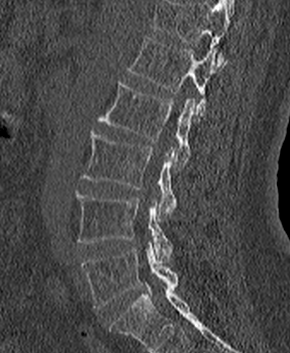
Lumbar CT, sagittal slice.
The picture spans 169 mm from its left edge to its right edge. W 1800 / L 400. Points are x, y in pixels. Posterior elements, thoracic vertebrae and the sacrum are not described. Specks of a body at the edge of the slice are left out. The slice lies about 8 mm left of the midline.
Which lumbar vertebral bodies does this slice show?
L1, L2, L3, L4 and L5.
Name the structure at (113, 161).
The L3 vertebral body.
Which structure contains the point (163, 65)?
The L1 vertebral body.
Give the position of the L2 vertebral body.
(137, 112).
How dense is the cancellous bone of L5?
Mean attenuation inside L5: about 80 HU.